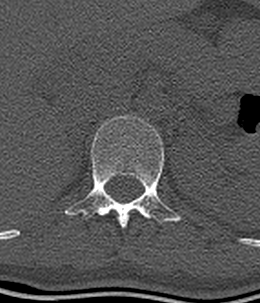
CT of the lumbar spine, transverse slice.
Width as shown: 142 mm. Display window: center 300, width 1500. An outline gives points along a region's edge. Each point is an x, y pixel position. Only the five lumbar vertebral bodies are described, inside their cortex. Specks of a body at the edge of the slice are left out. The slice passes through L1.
The L1 vertebral body is shown. The cancellous bone of L1 covers about 10.6 cm² here.
Position of the L1 body: outline 117,118 136,118 155,130 162,144 162,164 153,184 131,173 96,178 94,139 107,122.